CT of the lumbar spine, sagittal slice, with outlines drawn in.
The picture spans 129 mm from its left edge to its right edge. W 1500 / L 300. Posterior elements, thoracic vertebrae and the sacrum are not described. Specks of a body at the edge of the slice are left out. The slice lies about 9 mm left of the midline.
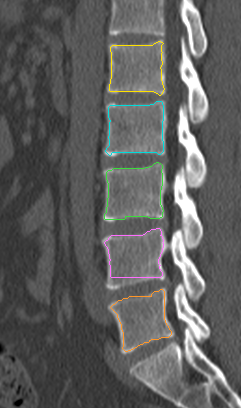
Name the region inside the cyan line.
The L2 body.
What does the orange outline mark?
The cancellous bone of the L5 body. The cancellous bone of L5 measures about 190 HU.
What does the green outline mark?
The cancellous bone of the L3 body.
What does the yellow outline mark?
The cancellous bone of the L1 body.
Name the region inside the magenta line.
The L4 body. Mean attenuation inside L4: about 200 HU.